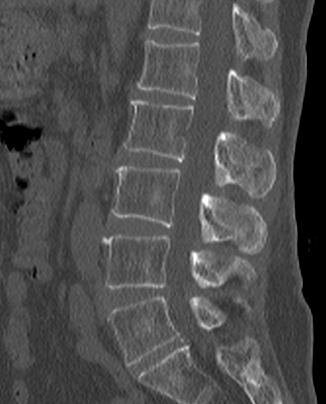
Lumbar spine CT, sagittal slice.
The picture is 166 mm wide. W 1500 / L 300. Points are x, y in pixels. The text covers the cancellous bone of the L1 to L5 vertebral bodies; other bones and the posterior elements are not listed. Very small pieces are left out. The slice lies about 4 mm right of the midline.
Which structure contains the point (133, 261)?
The L4 vertebral body.
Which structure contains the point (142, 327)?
The L5 vertebral body.
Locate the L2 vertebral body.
(156, 129).
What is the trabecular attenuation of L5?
Trabecular attenuation at L5 is about 80 HU.